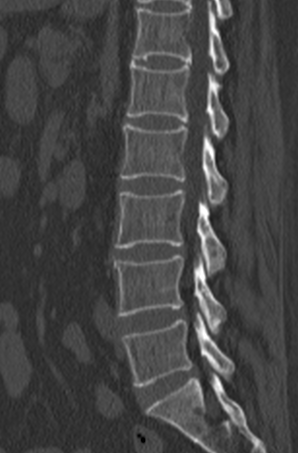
Lumbar CT, sagittal slice.
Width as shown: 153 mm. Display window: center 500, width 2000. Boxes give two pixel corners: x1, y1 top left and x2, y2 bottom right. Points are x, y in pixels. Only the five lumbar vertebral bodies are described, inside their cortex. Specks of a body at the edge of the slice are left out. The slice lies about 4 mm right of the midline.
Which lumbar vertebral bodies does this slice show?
L1, L2, L3, L4 and L5.
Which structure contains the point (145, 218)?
The L3 body.
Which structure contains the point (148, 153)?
The L2 body.
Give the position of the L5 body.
Box x1=125 y1=322 x2=190 y2=384.
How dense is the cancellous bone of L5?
Trabecular attenuation at L5 is about 160 HU.